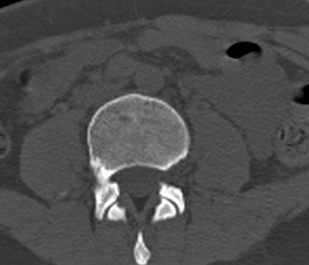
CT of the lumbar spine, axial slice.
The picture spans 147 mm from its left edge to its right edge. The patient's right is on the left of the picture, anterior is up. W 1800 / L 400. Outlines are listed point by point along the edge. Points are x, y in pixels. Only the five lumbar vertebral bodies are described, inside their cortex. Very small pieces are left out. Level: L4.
The slice cuts through the L4 vertebral body. Cross-sectional area of the cancellous bone of L4: about 12.5 cm².
Position of the L4 body: outline 130,95 156,99 174,111 188,147 166,167 138,162 103,173 91,157 91,124 104,107.